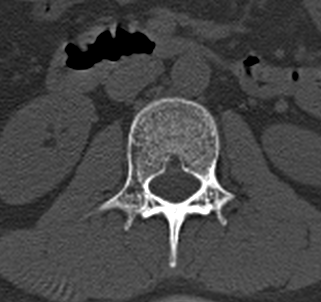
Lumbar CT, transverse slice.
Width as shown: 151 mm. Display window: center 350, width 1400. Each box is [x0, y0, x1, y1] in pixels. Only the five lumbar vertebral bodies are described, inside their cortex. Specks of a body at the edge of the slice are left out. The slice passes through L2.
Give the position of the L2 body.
Box [129, 100, 216, 180].
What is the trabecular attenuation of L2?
The cancellous bone of L2 measures about 220 HU.